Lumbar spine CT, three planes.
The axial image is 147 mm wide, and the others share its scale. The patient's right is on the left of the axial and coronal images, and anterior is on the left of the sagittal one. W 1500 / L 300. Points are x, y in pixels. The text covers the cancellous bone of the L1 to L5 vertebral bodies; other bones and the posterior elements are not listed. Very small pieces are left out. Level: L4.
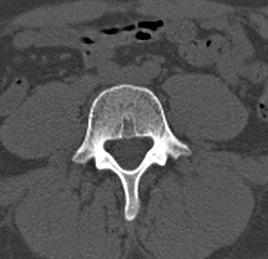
Image 1, axial: L4 body at (106, 120).
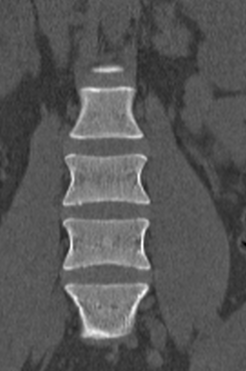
Image 2, coronal: L2 body at (106, 115); L3 body at (115, 179); L4 body at (121, 241); L5 body at (107, 308).
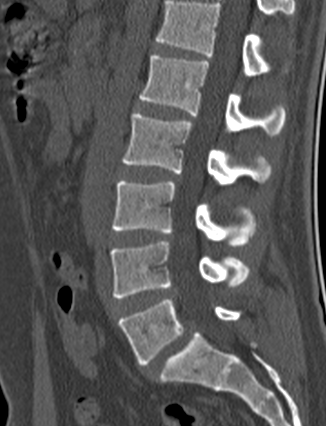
Image 3, sagittal: L1 body at (172, 82); L2 body at (151, 136); L3 body at (140, 206); L4 body at (131, 276); L5 body at (148, 330).
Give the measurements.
Trabecular attenuation: 270 HU at L1, 280 HU at L2, 280 HU at L3, 270 HU at L4 and 300 HU at L5. Lordosis from the top of L1 to the bottom of L5 measures about 40°. Heights of L4 within the cortex: about 26 mm anterior, 21 mm central, 24 mm posterior. Heights of L2 within the cortex: about 26 mm anterior, 24 mm central, 26 mm posterior.